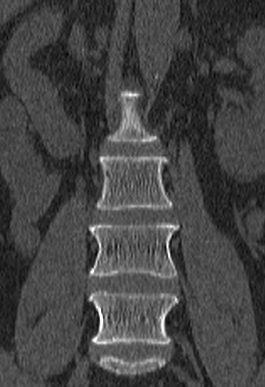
Lumbar spine CT, coronal slice.
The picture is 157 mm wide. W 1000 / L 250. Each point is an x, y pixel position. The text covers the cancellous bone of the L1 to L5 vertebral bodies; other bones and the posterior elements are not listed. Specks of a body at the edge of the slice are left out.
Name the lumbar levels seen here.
L2, L3, L4 and L5.
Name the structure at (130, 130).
The L2 vertebral body.
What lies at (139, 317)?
The L5 vertebral body.
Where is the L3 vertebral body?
(130, 183).
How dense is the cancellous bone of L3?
The cancellous bone of L3 measures about 110 HU.